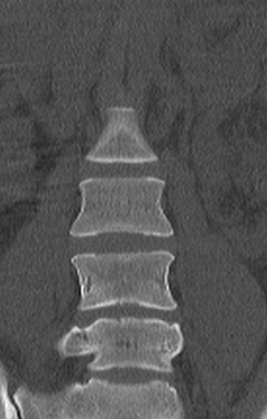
CT of the lumbar spine, coronal slice.
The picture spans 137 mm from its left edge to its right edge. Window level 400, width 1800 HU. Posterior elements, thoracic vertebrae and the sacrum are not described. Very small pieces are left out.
The slice shows the L2, L3, L4 and L5 vertebral bodies. The cancellous bone measures about 240 HU at L2, 230 HU at L3, 270 HU at L4 and 290 HU at L5.